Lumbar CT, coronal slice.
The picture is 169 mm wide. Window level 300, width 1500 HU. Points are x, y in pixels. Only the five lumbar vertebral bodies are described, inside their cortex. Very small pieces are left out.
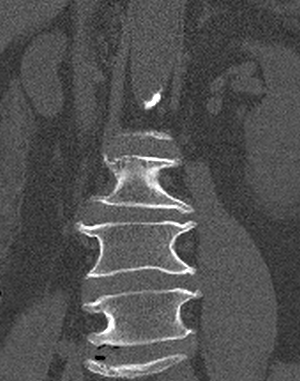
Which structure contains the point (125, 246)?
The L4 vertebral body.
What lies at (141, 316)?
The L5 vertebral body.
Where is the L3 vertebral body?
(136, 191).
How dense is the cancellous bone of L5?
Trabecular attenuation at L5 is about 120 HU.